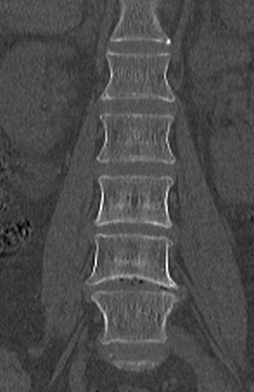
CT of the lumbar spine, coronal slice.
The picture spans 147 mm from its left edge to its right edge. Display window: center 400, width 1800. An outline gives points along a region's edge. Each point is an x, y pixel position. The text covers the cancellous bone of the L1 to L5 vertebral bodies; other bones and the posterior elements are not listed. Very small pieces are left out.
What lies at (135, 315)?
The body of L5.
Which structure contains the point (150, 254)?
The body of L4.
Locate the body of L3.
Outline (104, 176) (170, 178) (164, 202) (169, 226) (127, 221) (98, 225), leaving out outline (132, 193) (140, 194) (141, 202) (139, 206) (132, 206) (128, 203) (130, 194).
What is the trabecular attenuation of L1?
Mean attenuation inside L1: about 130 HU.